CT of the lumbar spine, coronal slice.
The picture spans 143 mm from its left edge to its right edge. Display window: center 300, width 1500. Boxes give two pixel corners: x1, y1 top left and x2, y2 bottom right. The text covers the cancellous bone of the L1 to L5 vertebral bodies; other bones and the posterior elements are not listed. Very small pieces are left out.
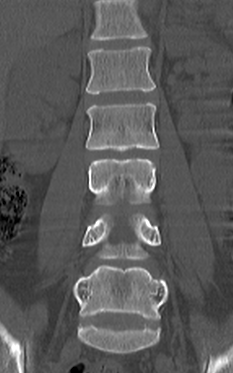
Findings: The slice cuts through L1, L2, L3, L4 and L5. Trabecular attenuation: 190 HU at L1, 220 HU at L2, 270 HU at L3 and 250 HU at L5.
L1 body: box x1=88 y1=48 x2=154 y2=91.
The L2 body is at box x1=88 y1=104 x2=157 y2=149.
The L3 body is at box x1=91 y1=161 x2=153 y2=195.
L4 body, in 2 parts: box x1=88 y1=221 x2=106 y2=242; box x1=139 y1=221 x2=156 y2=242.
The L5 body is at box x1=79 y1=268 x2=161 y2=318.